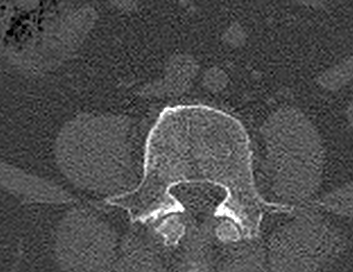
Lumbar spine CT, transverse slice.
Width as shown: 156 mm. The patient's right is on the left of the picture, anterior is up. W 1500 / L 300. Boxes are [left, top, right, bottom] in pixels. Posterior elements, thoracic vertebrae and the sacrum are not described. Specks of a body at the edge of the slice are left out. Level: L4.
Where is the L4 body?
Box [146, 108, 251, 192].
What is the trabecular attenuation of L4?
The cancellous bone of L4 measures about 140 HU.